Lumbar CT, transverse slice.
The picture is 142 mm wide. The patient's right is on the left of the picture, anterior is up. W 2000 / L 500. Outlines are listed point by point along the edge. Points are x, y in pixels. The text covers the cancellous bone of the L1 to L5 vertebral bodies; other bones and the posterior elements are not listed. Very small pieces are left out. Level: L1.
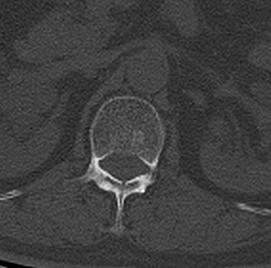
The L1 vertebral body is shown. Cross-sectional area of the cancellous bone of L1: about 9.2 cm².
Position of the L1 body: outline 116,99 143,101 156,113 163,136 153,164 125,150 95,158 94,123 103,106.